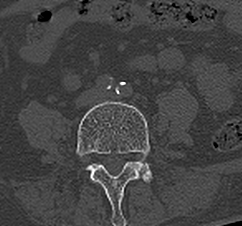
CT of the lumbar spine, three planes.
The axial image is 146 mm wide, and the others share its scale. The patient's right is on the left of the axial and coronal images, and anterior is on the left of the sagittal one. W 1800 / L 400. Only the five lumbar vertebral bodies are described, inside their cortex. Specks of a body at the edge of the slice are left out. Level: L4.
Image 1, axial: L4, about 90 HU.
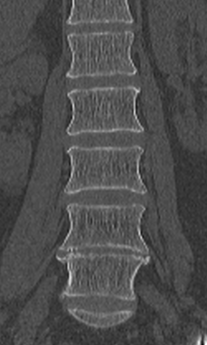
Image 2, coronal: L1, L2, L3, L4 and L5.
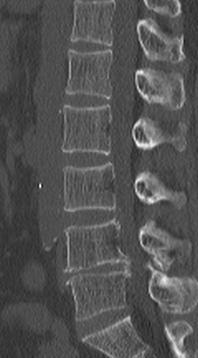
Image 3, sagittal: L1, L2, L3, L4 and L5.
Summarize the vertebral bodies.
The cancellous bone measures about 120 HU at L1, 110 HU at L2, 100 HU at L3, 100 HU at L4 and 110 HU at L5. The angle between the upper endplate of L1 and the lower endplate of L5 is about 20°. Heights of L5 within the cortex: about 30 mm anterior, 21 mm central, 22 mm posterior. Heights of L2 within the cortex: about 26 mm anterior, 24 mm central, 27 mm posterior.